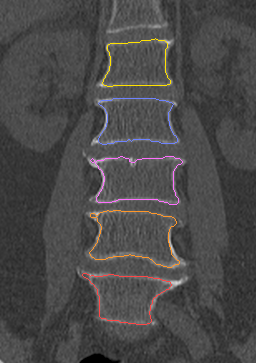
Lumbar spine CT, coronal slice, with colored outlines.
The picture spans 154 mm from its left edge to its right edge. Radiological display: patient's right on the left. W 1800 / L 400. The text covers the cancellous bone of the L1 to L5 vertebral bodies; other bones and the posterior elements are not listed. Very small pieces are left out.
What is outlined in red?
The cancellous bone of the L5 vertebral body. Trabecular attenuation at L5 is about 80 HU.
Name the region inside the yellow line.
The L1 vertebral body.
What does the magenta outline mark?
The cancellous bone of the L3 vertebral body.
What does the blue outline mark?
The L2 vertebral body.
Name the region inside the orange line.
The cancellous bone of the L4 vertebral body.